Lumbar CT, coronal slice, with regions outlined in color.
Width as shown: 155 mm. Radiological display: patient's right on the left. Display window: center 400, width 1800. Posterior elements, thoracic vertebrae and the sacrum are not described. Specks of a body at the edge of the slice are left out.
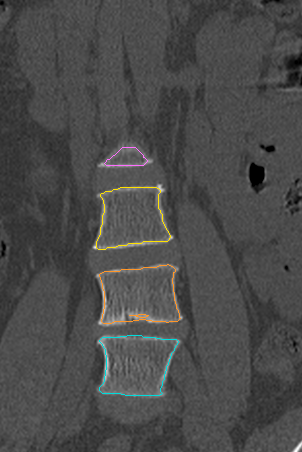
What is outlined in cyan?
The body of L5. Trabecular attenuation at L5 is about 150 HU.
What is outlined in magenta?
The body of L2.
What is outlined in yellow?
The cancellous bone of the body of L3.
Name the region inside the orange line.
The body of L4.